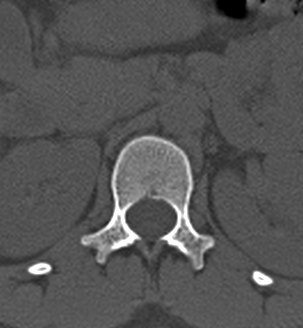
Lumbar CT, axial slice.
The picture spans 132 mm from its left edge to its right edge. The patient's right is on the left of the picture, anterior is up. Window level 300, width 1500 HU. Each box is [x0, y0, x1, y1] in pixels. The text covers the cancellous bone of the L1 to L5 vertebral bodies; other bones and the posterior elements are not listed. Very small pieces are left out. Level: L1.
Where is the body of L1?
Box [115, 139, 188, 212].
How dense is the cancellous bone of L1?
The cancellous bone of L1 measures about 270 HU.